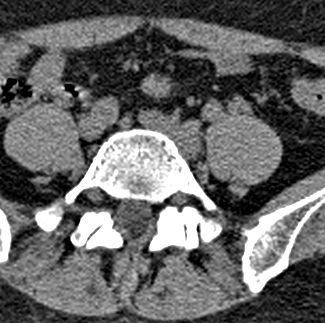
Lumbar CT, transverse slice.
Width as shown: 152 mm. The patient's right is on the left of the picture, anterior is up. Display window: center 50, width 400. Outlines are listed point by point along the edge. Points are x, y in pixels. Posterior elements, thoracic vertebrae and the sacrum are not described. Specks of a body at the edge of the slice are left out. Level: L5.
{"body of L5": "outline 136,132 157,135 169,143 193,187 152,198 120,196 100,184 88,183 109,143"}
The slice cuts through the L5 vertebral body. It measures about 49 mm across and 30 mm from front to back on this slice. Trabecular attenuation at L5 is about 200 HU.